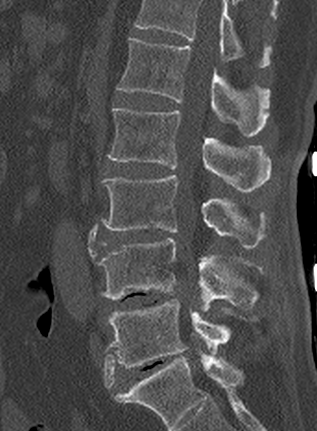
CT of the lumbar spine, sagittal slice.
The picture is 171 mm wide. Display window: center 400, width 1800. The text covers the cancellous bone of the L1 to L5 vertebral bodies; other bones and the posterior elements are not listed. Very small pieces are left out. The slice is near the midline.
The slice cuts through L1, L2, L3, L4 and L5. Trabecular attenuation: 100 HU at L1, 100 HU at L2, 80 HU at L3, 120 HU at L4 and 140 HU at L5. Heights of L2 within the cortex: about 28 mm anterior, 25 mm central, 27 mm posterior.